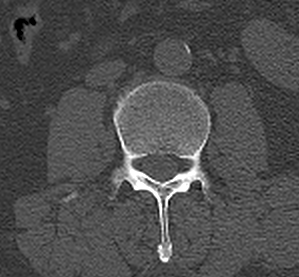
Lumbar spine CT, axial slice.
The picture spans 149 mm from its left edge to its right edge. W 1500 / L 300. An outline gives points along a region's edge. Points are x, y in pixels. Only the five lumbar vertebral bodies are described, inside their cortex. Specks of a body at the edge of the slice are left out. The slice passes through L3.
The L3 vertebral body is shown. The cancellous bone of L3 covers about 13.2 cm² here. Trabecular attenuation at L3 is about 170 HU.
{"body of L3": "outline 149,83 185,88 208,110 209,133 192,157 163,151 132,156 124,146 116,123 121,102"}